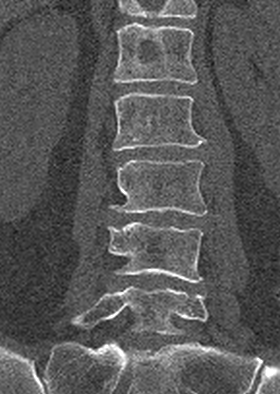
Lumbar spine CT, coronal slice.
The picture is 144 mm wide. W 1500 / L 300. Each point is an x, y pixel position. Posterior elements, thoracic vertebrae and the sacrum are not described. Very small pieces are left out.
The slice cuts through L1, L2, L3, L4 and L5. The cancellous bone measures about 120 HU at L1, 140 HU at L2, 120 HU at L3 and 140 HU at L4.
{"L1 body": "(177, 65)", "L2 body": "(173, 127)", "L3 body": "(179, 181)", "L4 body": "(176, 251)", "L5 body": "(166, 301); (160, 326)"}